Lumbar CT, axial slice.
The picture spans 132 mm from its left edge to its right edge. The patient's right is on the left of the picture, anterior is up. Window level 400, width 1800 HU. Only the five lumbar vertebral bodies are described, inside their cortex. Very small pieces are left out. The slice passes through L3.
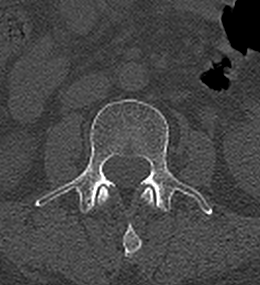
The L3 vertebral body is shown. Here it is about 38 mm across and 33 mm from front to back. Mean attenuation inside L3: about 110 HU.